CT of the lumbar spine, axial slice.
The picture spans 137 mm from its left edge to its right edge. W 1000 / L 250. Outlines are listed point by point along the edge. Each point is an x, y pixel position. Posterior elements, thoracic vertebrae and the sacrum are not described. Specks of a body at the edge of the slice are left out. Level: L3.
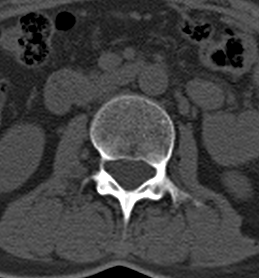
The L3 vertebral body is shown. The cancellous bone of L3 covers about 11.1 cm² here. The cancellous bone of L3 measures about 100 HU.
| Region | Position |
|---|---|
| body of L3 | outline (123, 97) (156, 104) (171, 122) (173, 143) (160, 165) (140, 158) (110, 158) (94, 144) (96, 116) (107, 104) |